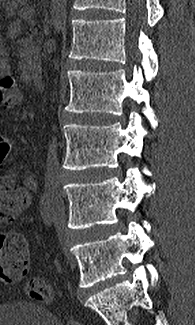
CT of the lumbar spine, 5 sagittal slices.
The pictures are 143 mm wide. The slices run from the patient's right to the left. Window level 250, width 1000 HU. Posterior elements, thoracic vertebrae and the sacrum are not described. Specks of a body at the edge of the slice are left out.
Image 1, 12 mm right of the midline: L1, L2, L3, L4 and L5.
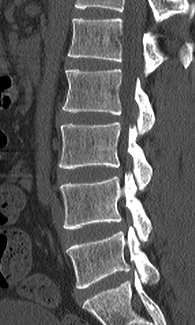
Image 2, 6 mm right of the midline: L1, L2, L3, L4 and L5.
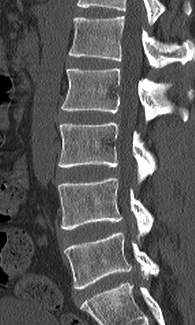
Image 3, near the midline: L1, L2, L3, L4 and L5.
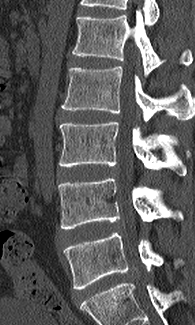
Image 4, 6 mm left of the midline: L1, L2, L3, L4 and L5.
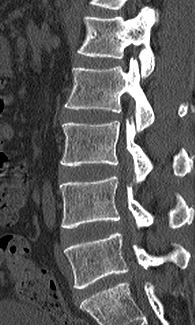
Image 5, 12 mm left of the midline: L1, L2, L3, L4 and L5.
The cancellous bone measures about 180 HU at L1, 180 HU at L2, 170 HU at L3, 180 HU at L4 and 180 HU at L5. Lordosis from the top of L1 to the bottom of L5 measures about 25°. Inside its endplates, L5 is about 30 mm high at the front, 24 mm centrally and 26 mm at the back. Heights of L1 within the cortex: about 27 mm anterior, 27 mm central, 29 mm posterior.